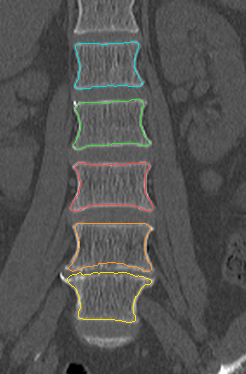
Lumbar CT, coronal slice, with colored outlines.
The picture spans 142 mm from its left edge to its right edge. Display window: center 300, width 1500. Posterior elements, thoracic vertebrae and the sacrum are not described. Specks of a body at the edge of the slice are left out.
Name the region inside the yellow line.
The L5 vertebral body.
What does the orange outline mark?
The cancellous bone of the L4 vertebral body.
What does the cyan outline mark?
The L1 vertebral body.
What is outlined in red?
The cancellous bone of the L3 vertebral body. The cancellous bone of L3 measures about 100 HU.
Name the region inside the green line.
The L2 vertebral body.